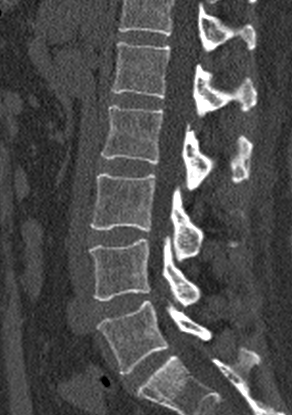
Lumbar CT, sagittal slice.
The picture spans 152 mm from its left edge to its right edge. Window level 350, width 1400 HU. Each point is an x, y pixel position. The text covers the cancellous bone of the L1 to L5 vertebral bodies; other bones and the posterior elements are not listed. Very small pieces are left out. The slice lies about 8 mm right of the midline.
Findings: Lumbar vertebral bodies on this slice: L1, L2, L3, L4 and L5. The cancellous bone measures about 170 HU at L1, 150 HU at L2, 140 HU at L3, 140 HU at L4 and 170 HU at L5.
The L1 body is at (140, 69).
L2 body: (133, 133).
L3 body: (120, 201).
Position of the L4 body: (119, 269).
The L5 body is at (132, 336).